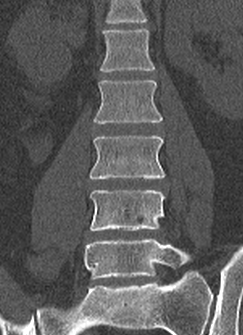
CT of the lumbar spine, coronal slice.
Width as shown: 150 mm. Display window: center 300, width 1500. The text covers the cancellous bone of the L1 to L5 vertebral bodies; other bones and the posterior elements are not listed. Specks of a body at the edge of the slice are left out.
Findings: Lumbar vertebral bodies on this slice: L1, L2, L3, L4 and L5.